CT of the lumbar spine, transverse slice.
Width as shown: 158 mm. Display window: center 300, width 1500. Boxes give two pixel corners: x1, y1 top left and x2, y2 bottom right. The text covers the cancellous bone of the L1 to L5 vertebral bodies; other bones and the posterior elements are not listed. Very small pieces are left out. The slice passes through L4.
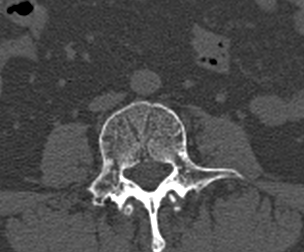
Findings: The slice cuts through the L4 vertebral body. Here it is about 43 mm across and 35 mm from front to back. The cancellous bone of L4 measures about 140 HU.
The L4 vertebral body is at box x1=101 y1=103 x2=184 y2=171.